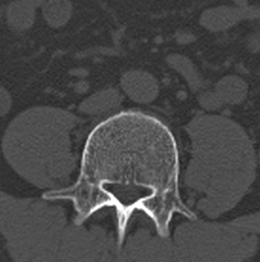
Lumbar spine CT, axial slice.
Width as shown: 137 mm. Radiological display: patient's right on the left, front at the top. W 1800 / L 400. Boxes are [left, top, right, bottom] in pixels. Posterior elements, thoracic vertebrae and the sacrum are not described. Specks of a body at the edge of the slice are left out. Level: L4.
Position of the L4 vertebral body: box [82, 113, 176, 192].
The L4 vertebral body is shown. It measures about 50 mm across and 42 mm from front to back on this slice.